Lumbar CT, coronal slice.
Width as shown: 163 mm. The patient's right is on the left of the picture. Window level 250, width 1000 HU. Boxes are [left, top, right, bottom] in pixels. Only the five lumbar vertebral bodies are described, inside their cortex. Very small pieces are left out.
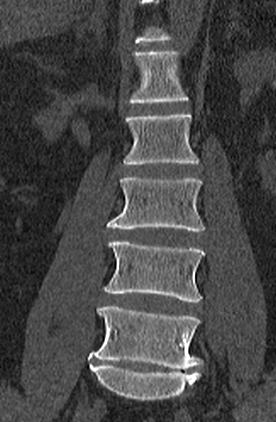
Findings: The slice cuts through L1, L2, L3, L4 and L5.
The L1 body is at box [133, 52, 184, 102].
The L2 body is at box [127, 116, 196, 163].
The L3 body is at box [111, 179, 202, 229].
L4 body: box [107, 242, 202, 301].
L5 body: box [98, 309, 198, 367].